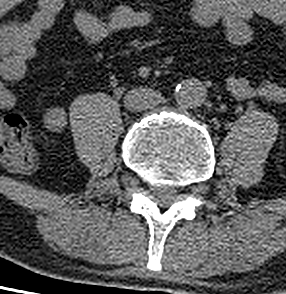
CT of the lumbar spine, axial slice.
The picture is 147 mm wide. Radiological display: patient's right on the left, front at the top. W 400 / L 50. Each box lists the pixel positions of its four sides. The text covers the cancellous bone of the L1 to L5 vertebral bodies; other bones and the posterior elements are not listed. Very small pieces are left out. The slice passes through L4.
The L4 vertebral body is shown. Cross-sectional area of the cancellous bone of L4: about 12.1 cm². Trabecular attenuation at L4 is about 100 HU.
{"L4 vertebral body": "box left=126, top=116, right=212, bottom=183"}